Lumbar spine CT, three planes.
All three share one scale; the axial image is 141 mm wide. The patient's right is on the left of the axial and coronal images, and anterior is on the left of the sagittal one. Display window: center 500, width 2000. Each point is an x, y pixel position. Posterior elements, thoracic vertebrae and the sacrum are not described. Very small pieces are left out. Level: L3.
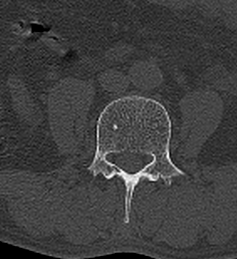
Image 1, axial: L3 body at (136, 123).
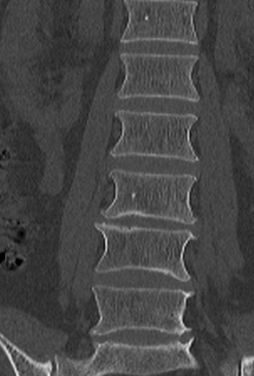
Image 2, coronal: L1 body at (166, 76); L2 body at (167, 135); L3 body at (163, 196); L4 body at (141, 247); L5 body at (120, 308).
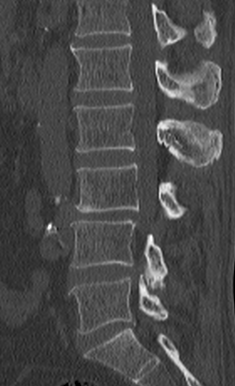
Image 3, sagittal: L1 body at (105, 69); L2 body at (106, 126); L3 body at (102, 189); L4 body at (96, 242); L5 body at (99, 303).
The cancellous bone measures about 120 HU at L1, 110 HU at L2, 110 HU at L3, 100 HU at L4 and 100 HU at L5. The angle between the upper endplate of L1 and the lower endplate of L5 is about 15°. Inside its endplates, L1 is about 26 mm high at the front, 23 mm centrally and 26 mm at the back. Heights of L5 within the cortex: about 29 mm anterior, 23 mm central, 24 mm posterior.